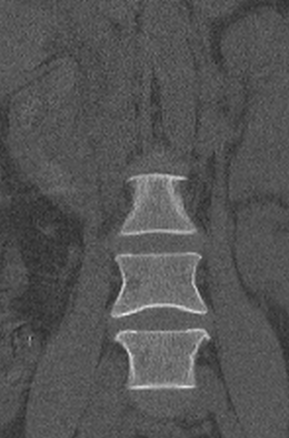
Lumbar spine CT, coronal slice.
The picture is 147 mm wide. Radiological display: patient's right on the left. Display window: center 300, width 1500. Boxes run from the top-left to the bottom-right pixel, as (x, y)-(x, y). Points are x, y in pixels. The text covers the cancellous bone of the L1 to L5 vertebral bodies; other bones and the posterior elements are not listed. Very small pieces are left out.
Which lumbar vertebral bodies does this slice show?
L3, L4 and L5.
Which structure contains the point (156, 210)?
The L3 vertebral body.
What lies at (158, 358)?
The L5 vertebral body.
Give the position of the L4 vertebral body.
Box (113, 254)-(205, 317).
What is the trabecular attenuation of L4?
Trabecular attenuation at L4 is about 170 HU.